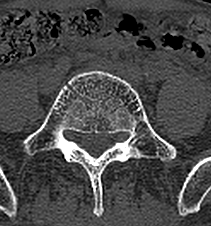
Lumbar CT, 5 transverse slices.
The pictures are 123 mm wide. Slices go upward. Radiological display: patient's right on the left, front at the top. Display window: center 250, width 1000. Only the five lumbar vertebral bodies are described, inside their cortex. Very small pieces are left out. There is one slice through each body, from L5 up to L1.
Image 1, axial: L5, about 110 HU.
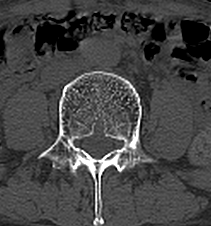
Image 2, axial: L4, about 60 HU.
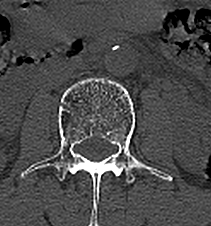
Image 3, axial: L3, about 80 HU.
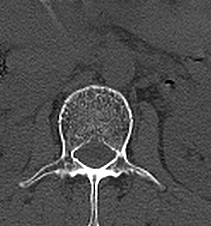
Image 4, axial: L2, about 90 HU.
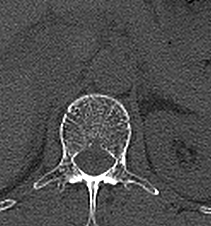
Image 5, axial: L1, about 100 HU.
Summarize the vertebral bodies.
Summary: The cancellous bone measures about 110 HU at L1, 100 HU at L2, 90 HU at L3, 90 HU at L4 and 100 HU at L5.